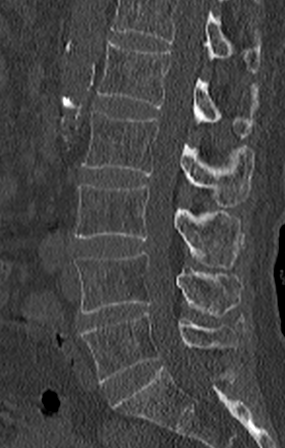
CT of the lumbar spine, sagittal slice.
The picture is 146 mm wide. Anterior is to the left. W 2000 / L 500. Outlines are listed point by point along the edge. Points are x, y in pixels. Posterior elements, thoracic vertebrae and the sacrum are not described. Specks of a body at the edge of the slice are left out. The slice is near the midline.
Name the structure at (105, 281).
The L4 vertebral body.
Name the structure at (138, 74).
The L1 vertebral body.
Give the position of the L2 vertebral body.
Outline 94,112 110,120 155,120 149,173 130,167 87,166.
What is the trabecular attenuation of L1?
Mean attenuation inside L1: about 70 HU.